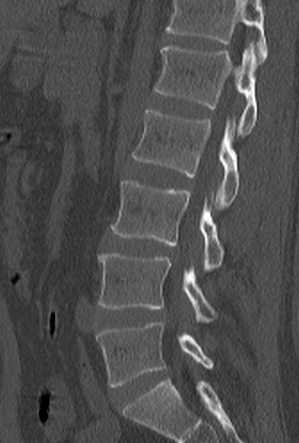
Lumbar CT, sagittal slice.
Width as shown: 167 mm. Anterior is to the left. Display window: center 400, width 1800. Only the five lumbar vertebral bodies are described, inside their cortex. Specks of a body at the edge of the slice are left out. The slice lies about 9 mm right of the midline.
Findings: The slice shows the L1, L2, L3, L4 and L5 vertebral bodies.